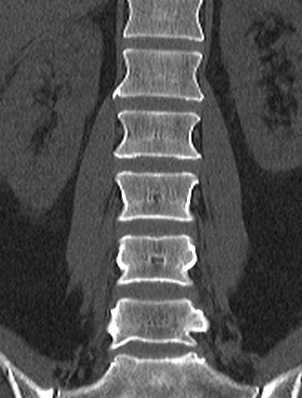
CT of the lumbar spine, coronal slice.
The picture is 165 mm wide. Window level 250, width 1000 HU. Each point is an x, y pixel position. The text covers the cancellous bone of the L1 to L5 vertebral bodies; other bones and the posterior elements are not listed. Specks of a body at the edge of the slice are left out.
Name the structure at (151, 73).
The L1 vertebral body.
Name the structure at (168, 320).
The L5 vertebral body.
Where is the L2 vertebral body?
(148, 133).
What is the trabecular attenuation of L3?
The cancellous bone of L3 measures about 210 HU.